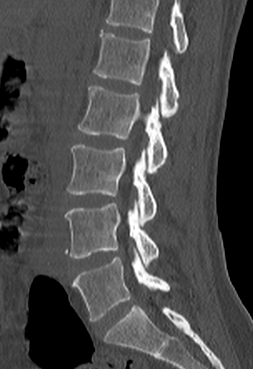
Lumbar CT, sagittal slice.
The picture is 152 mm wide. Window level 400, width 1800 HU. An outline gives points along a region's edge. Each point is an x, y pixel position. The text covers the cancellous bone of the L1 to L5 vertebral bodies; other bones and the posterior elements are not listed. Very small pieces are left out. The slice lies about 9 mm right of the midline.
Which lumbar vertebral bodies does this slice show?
L1, L2, L3, L4 and L5.
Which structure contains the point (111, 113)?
The L2 vertebral body.
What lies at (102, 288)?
The L5 vertebral body.
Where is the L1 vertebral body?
Outline 102,35 110,35 117,40 148,41 140,83 130,78 107,77 96,71 104,43.
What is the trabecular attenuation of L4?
Mean attenuation inside L4: about 240 HU.